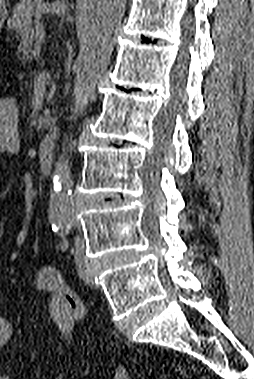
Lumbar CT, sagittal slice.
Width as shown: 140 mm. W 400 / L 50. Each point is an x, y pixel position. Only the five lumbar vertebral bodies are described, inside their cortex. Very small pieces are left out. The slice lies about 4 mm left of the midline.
The slice cuts through L1, L2, L3, L4 and L5. Trabecular attenuation: 90 HU at L1, 120 HU at L2, 70 HU at L3, 80 HU at L4 and 90 HU at L5. Heights of L3 within the cortex: about 24 mm anterior, 21 mm central, 24 mm posterior.
{"body of L1": "(145, 65)", "body of L2": "(123, 115)", "body of L3": "(106, 170)", "body of L4": "(106, 230)", "body of L5": "(127, 287)"}